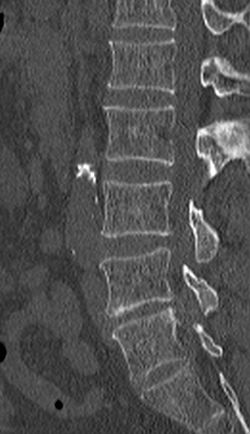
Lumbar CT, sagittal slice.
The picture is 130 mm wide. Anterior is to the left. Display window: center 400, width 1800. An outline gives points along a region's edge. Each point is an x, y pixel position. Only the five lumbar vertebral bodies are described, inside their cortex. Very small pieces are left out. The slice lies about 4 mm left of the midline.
The slice cuts through L1, L2, L3, L4 and L5. Trabecular attenuation: 130 HU at L1, 110 HU at L2, 130 HU at L3, 100 HU at L4 and 140 HU at L5. The angle between the upper endplate of L1 and the lower endplate of L5 is about 25°. Inside its endplates, L1 is about 24 mm high at the front, 22 mm centrally and 24 mm at the back.
The body of L1 is at outline (113, 42) (127, 45) (172, 42) (174, 53) (169, 64) (172, 88) (111, 88) (116, 64).
Body of L2: outline (109, 109) (170, 111) (170, 126) (159, 134) (170, 142) (170, 161) (161, 157) (109, 159) (113, 138).
Body of L3: outline (105, 182) (142, 188) (166, 184) (169, 187) (165, 206) (167, 231) (164, 234) (104, 234) (107, 222).
The body of L4 is at outline (162, 249) (169, 254) (165, 271) (169, 298) (122, 305) (109, 314) (111, 285) (102, 264) (109, 259) (149, 257).
Body of L5: outline (167, 311) (174, 320) (172, 337) (180, 349) (180, 356) (174, 361) (157, 364) (145, 376) (133, 380) (126, 350) (115, 333) (124, 324) (161, 316).